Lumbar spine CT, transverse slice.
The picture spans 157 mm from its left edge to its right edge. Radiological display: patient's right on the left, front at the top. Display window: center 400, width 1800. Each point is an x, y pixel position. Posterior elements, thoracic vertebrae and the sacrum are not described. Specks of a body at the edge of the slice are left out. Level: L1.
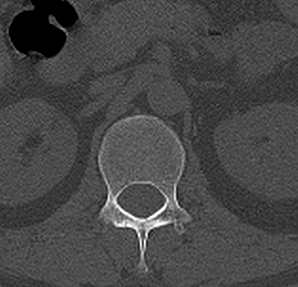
- The slice cuts through the L1 vertebral body.
- It measures about 44 mm across and 42 mm from front to back on this slice.
Position of the body of L1: (142, 149).